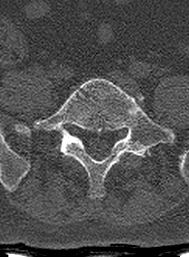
Lumbar spine CT, 5 transverse slices.
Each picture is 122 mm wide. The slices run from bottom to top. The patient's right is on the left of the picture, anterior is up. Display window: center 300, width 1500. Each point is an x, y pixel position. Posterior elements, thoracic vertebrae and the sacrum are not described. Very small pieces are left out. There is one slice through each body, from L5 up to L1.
Image 1, axial: L5 vertebral body at (98, 104).
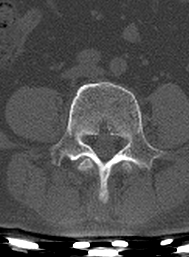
Image 2, axial: L4 vertebral body at (104, 101).
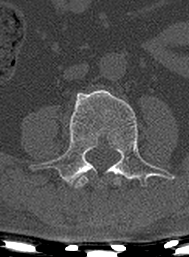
Image 3, axial: L3 vertebral body at (99, 114).
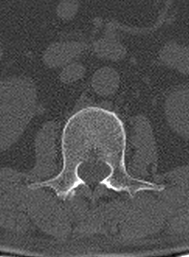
Image 4, axial: L2 vertebral body at (92, 128).
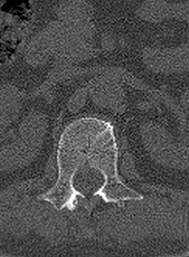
Image 5, axial: L1 vertebral body at (88, 142).
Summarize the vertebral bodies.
- Trabecular attenuation: 150 HU at L1, 160 HU at L2, 150 HU at L3, 140 HU at L4 and 170 HU at L5.